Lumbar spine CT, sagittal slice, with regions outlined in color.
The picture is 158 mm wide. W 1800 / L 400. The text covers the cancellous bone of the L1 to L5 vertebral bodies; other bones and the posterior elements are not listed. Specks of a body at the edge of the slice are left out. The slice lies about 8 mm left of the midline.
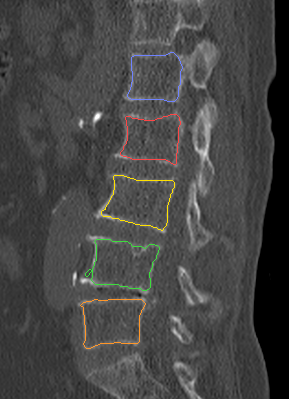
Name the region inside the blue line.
The body of L1.
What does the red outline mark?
The cancellous bone of the body of L2. The cancellous bone of L2 measures about 50 HU.
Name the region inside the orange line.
The body of L5.
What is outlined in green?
The body of L4. Mean attenuation inside L4: about 50 HU.
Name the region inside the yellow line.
The cancellous bone of the body of L3. The cancellous bone of L3 measures about 60 HU.